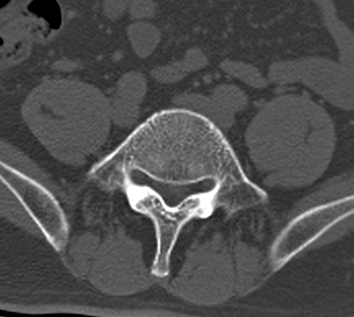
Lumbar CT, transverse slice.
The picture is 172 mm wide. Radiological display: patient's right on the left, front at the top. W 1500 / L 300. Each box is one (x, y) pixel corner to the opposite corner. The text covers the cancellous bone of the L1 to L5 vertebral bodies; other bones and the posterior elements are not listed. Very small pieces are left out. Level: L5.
- The L5 vertebral body is shown.
- The cancellous bone of L5 covers about 13.6 cm² here.
- The cancellous bone of L5 measures about 160 HU.
The L5 body is at box (118, 113) to (238, 183).